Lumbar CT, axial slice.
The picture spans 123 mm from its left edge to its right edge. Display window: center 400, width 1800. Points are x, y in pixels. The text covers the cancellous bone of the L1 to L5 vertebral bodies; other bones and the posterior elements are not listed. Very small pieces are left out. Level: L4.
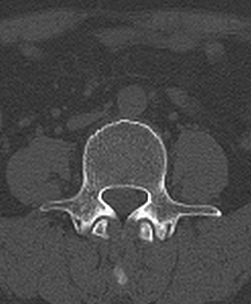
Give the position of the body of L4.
(121, 154).
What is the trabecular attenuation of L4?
Trabecular attenuation at L4 is about 110 HU.